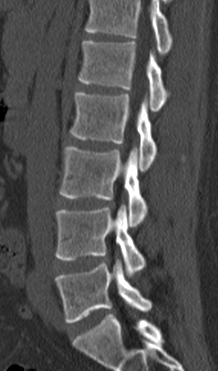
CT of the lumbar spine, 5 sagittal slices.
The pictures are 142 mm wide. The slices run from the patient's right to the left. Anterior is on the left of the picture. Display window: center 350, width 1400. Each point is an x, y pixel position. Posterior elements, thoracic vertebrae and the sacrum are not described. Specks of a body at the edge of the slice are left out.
Image 1, 12 mm right of the midline: L1 body at (112, 62); L2 body at (101, 117); L3 body at (87, 173); L4 body at (81, 234); L5 body at (81, 291).
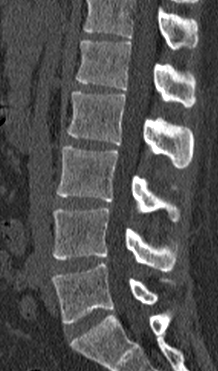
Image 2, 6 mm right of the midline: L1 body at (101, 61); L2 body at (96, 117); L3 body at (85, 172); L4 body at (79, 233); L5 body at (78, 291).
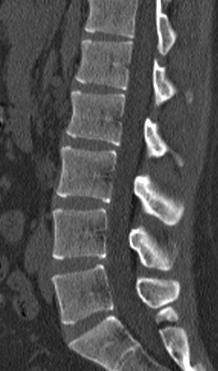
Image 3, near the midline: L1 body at (102, 61); L2 body at (93, 114); L3 body at (83, 174); L4 body at (74, 230); L5 body at (80, 293).
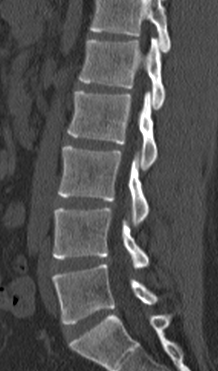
Image 4, 6 mm left of the midline: L1 body at (113, 62); L2 body at (102, 117); L3 body at (85, 173); L4 body at (78, 233); L5 body at (81, 292).
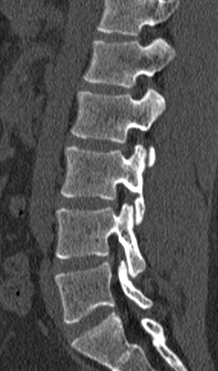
Image 5, 12 mm left of the midline: L1 body at (116, 63); L2 body at (102, 116); L3 body at (90, 173); L4 body at (82, 233); L5 body at (80, 290).
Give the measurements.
Summary: Trabecular attenuation: 200 HU at L1, 190 HU at L2, 190 HU at L3, 190 HU at L4 and 180 HU at L5. Lordosis from the top of L1 to the bottom of L5 measures about 25°. Heights of L4 within the cortex: about 29 mm anterior, 28 mm central, 29 mm posterior. Heights of L3 within the cortex: about 31 mm anterior, 28 mm central, 30 mm posterior.